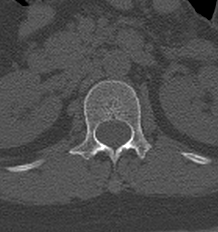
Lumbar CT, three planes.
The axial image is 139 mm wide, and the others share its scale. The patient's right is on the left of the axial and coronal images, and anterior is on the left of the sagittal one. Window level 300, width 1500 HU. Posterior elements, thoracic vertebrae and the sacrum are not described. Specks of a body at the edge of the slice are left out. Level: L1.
Image 1, axial: L1, about 150 HU.
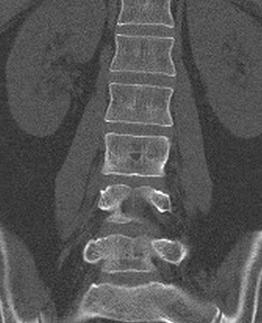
Image 2, coronal: L1, L2, L3, L4 and L5.
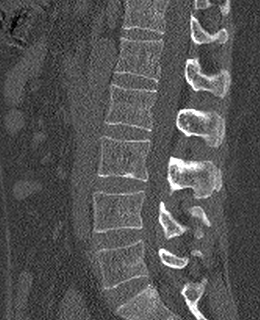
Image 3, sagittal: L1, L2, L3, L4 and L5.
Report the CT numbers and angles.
- The cancellous bone measures about 130 HU at L1, 120 HU at L2, 120 HU at L3, 120 HU at L4 and 120 HU at L5.
- The angle between the upper endplate of L1 and the lower endplate of L5 is about 20°.
- Inside its endplates, L5 is about 25 mm high at the front, 20 mm centrally and 21 mm at the back.
- Inside its endplates, L3 is about 24 mm high at the front, 21 mm centrally and 24 mm at the back.